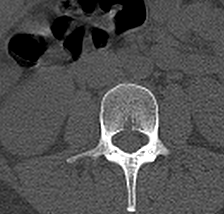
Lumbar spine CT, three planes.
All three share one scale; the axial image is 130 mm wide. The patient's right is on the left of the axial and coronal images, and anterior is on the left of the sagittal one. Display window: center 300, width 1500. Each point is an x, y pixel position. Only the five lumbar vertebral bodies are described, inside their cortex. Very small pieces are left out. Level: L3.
Image 1, axial: L3 vertebral body at (126, 101).
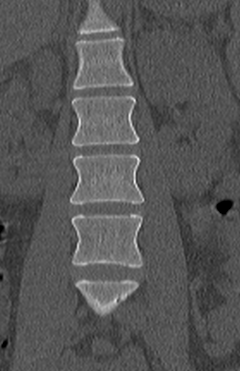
Image 2, coronal: L1 vertebral body at (101, 66); L2 vertebral body at (102, 120); L3 vertebral body at (107, 176); L4 vertebral body at (102, 238); L5 vertebral body at (104, 295).
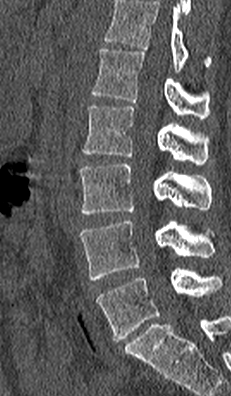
Image 3, sagittal: L1 vertebral body at (116, 79); L2 vertebral body at (106, 136); L3 vertebral body at (99, 181); L4 vertebral body at (103, 249); L5 vertebral body at (125, 307).
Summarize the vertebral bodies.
Trabecular attenuation: 220 HU at L1, 230 HU at L2, 230 HU at L3, 220 HU at L4 and 230 HU at L5. Lordosis from the top of L1 to the bottom of L5 measures about 35°. Heights of L5 within the cortex: about 27 mm anterior, 22 mm central, 24 mm posterior. Heights of L1 within the cortex: about 26 mm anterior, 25 mm central, 29 mm posterior.